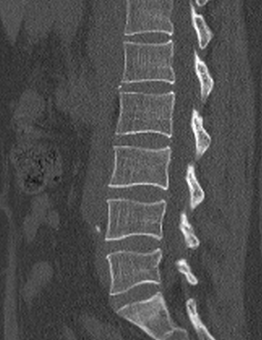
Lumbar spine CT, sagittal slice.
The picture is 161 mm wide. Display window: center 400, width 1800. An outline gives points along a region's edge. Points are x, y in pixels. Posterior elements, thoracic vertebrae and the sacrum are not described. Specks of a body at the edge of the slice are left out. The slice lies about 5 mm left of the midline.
Lumbar vertebral bodies on this slice: L1, L2, L3, L4 and L5. Lordosis from the top of L1 to the bottom of L5 measures about 20°.
L1 vertebral body: outline 127,43 137,45 171,44 169,65 172,71 172,81 165,79 144,79 142,81 125,82.
Position of the L2 vertebral body: outline 122,94 155,97 172,94 170,134 155,130 118,134.
L3 vertebral body: outline 117,147 149,151 168,149 167,187 154,183 112,186.
Position of the L4 vertebral body: outline 109,201 136,201 142,204 163,201 160,237 145,232 132,232 108,240.
L5 vertebral body: outline 111,253 159,253 156,266 158,281 141,281 123,292 112,293 114,282 109,258.